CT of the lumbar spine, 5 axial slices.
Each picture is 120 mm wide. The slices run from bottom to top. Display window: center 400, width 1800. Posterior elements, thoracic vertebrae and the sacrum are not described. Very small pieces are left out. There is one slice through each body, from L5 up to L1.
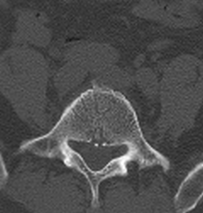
Image 1, axial: L5, about 150 HU.
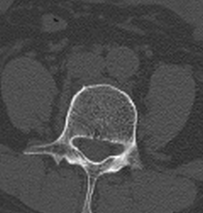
Image 2, axial: L4, about 120 HU.
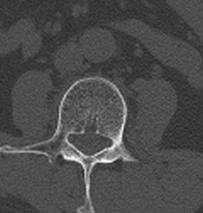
Image 3, axial: L3, about 110 HU.
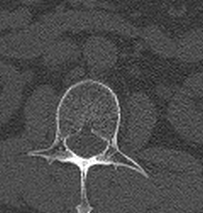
Image 4, axial: L2, about 110 HU.
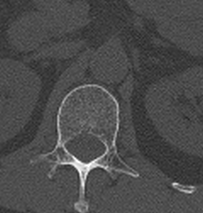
Image 5, axial: L1, about 130 HU.
- Trabecular attenuation: 120 HU at L1, 110 HU at L2, 110 HU at L3, 110 HU at L4 and 150 HU at L5.